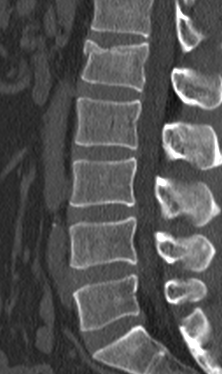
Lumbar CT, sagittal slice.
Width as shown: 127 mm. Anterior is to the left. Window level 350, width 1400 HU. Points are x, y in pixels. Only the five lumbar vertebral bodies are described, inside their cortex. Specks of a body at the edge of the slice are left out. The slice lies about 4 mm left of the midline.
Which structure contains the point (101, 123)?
The L2 vertebral body.
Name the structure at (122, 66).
The L1 vertebral body.
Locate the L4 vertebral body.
(92, 243).
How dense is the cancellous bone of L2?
Mean attenuation inside L2: about 170 HU.
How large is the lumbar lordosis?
Lordosis from the top of L1 to the bottom of L5 measures about 20°.